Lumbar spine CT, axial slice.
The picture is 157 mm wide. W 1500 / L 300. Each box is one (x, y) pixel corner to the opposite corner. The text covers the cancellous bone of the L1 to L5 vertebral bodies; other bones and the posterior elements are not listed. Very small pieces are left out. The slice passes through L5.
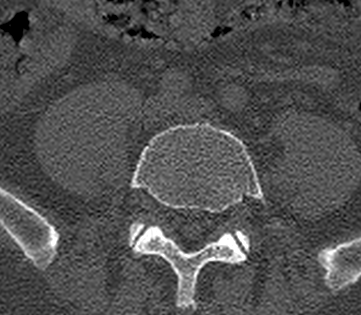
Findings: The slice cuts through the L5 vertebral body. The cancellous bone of L5 covers about 14.1 cm² here. Trabecular attenuation at L5 is about 130 HU.
The L5 body is at box (135, 128) to (259, 208).